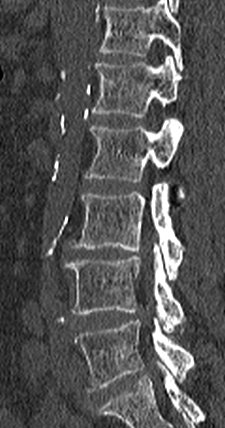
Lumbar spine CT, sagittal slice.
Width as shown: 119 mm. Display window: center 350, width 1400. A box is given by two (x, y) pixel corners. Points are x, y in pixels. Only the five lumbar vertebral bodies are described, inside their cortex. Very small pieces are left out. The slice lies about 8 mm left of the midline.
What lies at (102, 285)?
The L4 body.
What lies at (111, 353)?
The L5 body.
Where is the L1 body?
Box (96, 63)-(152, 115).
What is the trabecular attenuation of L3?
The cancellous bone of L3 measures about 130 HU.